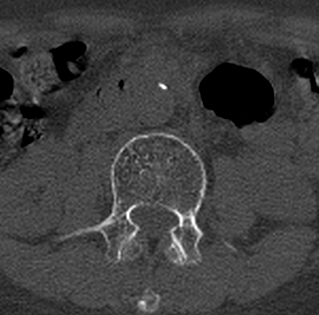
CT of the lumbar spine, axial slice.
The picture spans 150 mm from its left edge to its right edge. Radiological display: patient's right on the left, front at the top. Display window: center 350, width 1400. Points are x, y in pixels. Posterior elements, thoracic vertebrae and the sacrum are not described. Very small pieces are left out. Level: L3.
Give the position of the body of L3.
(157, 169).
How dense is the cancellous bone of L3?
The cancellous bone of L3 measures about 60 HU.